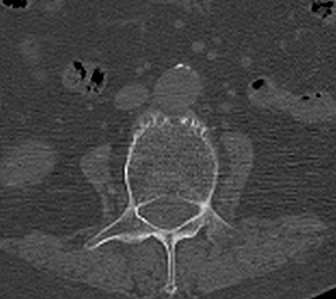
Lumbar CT, axial slice.
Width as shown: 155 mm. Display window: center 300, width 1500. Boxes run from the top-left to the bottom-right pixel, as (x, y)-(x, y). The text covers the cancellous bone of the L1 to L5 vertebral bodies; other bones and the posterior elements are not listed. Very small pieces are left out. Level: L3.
The slice cuts through the L3 vertebral body. The cancellous bone of L3 covers about 12.4 cm² here. The cancellous bone of L3 measures about 40 HU.
{"L3 vertebral body": "box (127, 119)-(215, 203)"}